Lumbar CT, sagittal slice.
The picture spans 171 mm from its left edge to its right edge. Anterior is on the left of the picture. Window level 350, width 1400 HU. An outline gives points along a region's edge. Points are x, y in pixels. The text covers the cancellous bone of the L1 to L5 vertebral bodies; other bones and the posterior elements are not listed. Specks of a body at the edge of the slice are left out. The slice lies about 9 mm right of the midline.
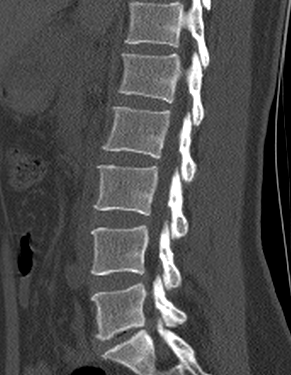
The slice cuts through L1, L2, L3, L4 and L5. The cancellous bone measures about 220 HU at L1, 210 HU at L2, 230 HU at L3, 210 HU at L4 and 240 HU at L5.
The body of L1 is at outline 125,54 142,57 175,56 177,70 172,82 172,99 123,92 127,73.
The body of L2 is at outline 117,108 132,112 167,112 158,156 142,151 105,148 116,126.
The body of L3 is at outline 102,166 124,170 155,169 147,214 136,209 97,208 102,195.
The body of L4 is at outline 141,227 146,233 141,256 142,272 125,268 94,273 97,256 94,231 128,231.
Body of L5: outline 139,285 143,288 140,307 143,324 130,325 101,339 100,308 94,296 105,292 125,292.